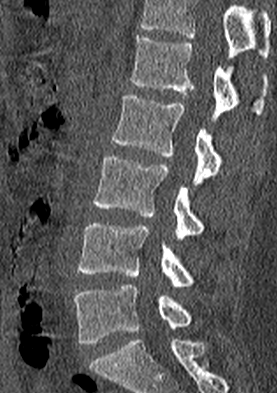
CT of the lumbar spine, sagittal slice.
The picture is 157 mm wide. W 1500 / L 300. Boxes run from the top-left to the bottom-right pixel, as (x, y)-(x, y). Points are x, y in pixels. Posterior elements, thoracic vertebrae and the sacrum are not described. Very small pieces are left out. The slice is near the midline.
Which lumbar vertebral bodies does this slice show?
L1, L2, L3, L4 and L5.
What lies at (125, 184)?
The body of L3.
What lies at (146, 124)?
The body of L2.
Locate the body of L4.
Box (80, 225)-(147, 274).
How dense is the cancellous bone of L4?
Trabecular attenuation at L4 is about 240 HU.
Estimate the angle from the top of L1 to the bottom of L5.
Lordosis from the top of L1 to the bottom of L5 measures about 25°.